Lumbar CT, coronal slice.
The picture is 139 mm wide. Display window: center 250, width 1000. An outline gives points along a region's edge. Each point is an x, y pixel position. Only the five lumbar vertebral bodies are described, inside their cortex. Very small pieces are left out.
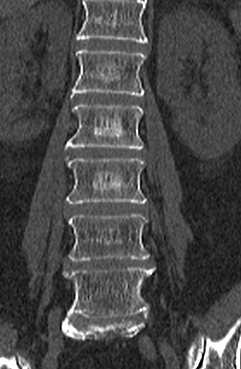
The slice shows the L1, L2, L3, L4 and L5 vertebral bodies. The cancellous bone measures about 120 HU at L1, 160 HU at L2, 160 HU at L3, 90 HU at L4 and 80 HU at L5.
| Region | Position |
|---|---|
| L1 vertebral body | outline 84,50 142,55 137,77 143,92 74,91 82,73 |
| L2 vertebral body | outline 91,106 137,108 140,116 136,134 142,146 73,147 70,144 81,130 77,108 |
| L3 vertebral body | outline 73,160 139,160 142,166 138,189 143,202 69,202 77,185 77,175 70,166 |
| L4 vertebral body | outline 135,214 143,218 140,245 146,256 124,253 80,259 72,257 77,245 77,234 72,221 75,216 113,217 |
| L5 vertebral body | outline 124,268 147,273 137,287 142,304 138,312 103,318 74,311 78,295 74,274 78,270 |